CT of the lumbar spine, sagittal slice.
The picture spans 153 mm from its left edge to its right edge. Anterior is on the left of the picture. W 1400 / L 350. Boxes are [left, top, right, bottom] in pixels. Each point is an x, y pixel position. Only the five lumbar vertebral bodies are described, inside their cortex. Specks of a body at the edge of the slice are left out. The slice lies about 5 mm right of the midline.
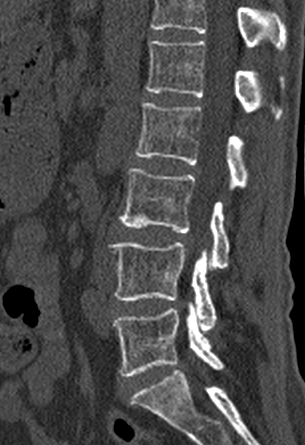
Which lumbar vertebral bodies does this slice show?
L1, L2, L3, L4 and L5.
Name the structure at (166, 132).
The L2 vertebral body.
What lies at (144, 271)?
The L4 vertebral body.
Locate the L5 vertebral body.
Box [117, 312, 175, 374].
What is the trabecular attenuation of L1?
Mean attenuation inside L1: about 140 HU.